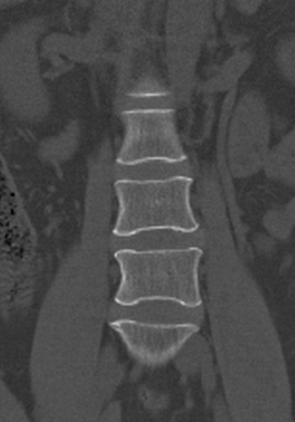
CT of the lumbar spine, coronal slice.
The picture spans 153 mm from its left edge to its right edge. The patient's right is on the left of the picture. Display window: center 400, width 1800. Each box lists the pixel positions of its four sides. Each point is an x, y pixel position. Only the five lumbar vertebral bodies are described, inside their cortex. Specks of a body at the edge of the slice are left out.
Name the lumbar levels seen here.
L2, L3, L4 and L5.
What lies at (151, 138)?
The body of L2.
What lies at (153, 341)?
The body of L5.
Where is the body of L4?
Box left=117, top=249, right=200, bottom=305.
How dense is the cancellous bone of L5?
Mean attenuation inside L5: about 90 HU.